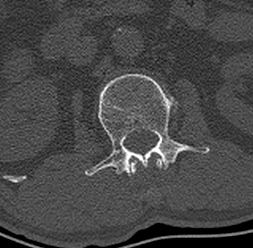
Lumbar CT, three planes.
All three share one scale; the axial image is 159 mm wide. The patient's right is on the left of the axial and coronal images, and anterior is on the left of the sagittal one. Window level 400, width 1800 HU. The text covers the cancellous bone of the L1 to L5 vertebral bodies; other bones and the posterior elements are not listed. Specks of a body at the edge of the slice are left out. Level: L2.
Image 1, axial: L2, about 150 HU.
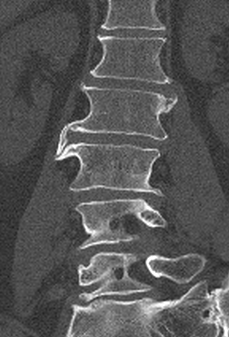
Image 2, coronal: L1, L2, L3, L4 and L5.
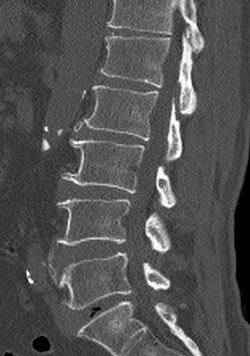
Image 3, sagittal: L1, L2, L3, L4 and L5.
The cancellous bone measures about 140 HU at L1, 150 HU at L2, 150 HU at L3, 140 HU at L4 and 140 HU at L5. Lordosis from the top of L1 to the bottom of L5 measures about 20°. Inside its endplates, L1 is about 25 mm high at the front, 25 mm centrally and 29 mm at the back. Inside its endplates, L5 is about 27 mm high at the front, 22 mm centrally and 24 mm at the back.